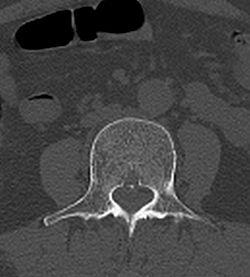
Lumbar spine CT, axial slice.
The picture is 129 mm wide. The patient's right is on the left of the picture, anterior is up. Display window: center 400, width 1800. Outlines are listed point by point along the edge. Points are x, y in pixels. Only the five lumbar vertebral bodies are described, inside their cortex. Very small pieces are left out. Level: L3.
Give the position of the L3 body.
Outline 122,119 154,123 168,133 177,163 165,188 156,192 135,178 127,179 107,196 92,187 94,141 106,127.
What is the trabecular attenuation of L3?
Trabecular attenuation at L3 is about 150 HU.